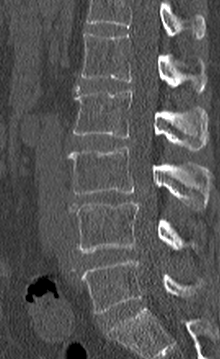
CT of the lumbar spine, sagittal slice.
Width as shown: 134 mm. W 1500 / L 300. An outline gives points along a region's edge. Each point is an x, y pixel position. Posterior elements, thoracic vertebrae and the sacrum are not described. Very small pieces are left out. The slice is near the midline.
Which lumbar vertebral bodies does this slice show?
L1, L2, L3, L4 and L5.
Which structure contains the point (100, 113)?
The L2 vertebral body.
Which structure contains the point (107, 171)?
The L3 vertebral body.
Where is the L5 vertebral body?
Outline 128,261 137,263 136,280 141,294 139,299 120,301 98,314 86,275 97,268 110,268.
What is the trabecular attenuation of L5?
Mean attenuation inside L5: about 90 HU.
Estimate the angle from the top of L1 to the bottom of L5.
Lordosis from the top of L1 to the bottom of L5 measures about 25°.